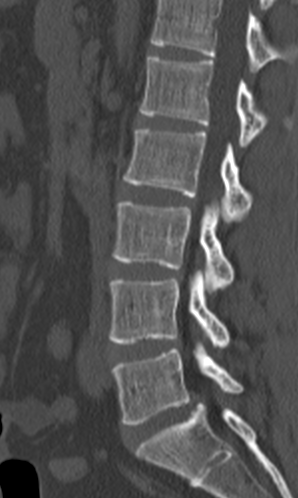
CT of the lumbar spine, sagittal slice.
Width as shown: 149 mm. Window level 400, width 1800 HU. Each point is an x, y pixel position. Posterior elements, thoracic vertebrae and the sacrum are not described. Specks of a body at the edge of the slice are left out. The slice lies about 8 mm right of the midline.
L1 vertebral body: (174, 88).
The L2 vertebral body is at (161, 158).
Position of the L3 vertebral body: (146, 232).
Position of the L4 vertebral body: (143, 309).
Position of the L5 vertebral body: (148, 386).
Findings: The slice cuts through L1, L2, L3, L4 and L5. The cancellous bone measures about 200 HU at L1, 230 HU at L2, 250 HU at L3, 240 HU at L4 and 240 HU at L5.